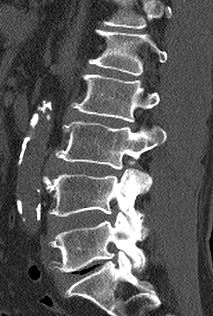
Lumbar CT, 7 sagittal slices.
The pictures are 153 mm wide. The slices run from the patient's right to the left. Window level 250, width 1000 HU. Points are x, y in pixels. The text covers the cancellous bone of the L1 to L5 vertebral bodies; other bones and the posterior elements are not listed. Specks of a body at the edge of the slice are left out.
Image 1, 12 mm right of the midline: L1 vertebral body at (119, 60); L2 vertebral body at (111, 97); L3 vertebral body at (91, 142); L4 vertebral body at (75, 193); L5 vertebral body at (81, 245).
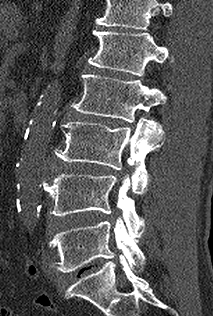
Image 2, 8 mm right of the midline: L1 vertebral body at (120, 51); L2 vertebral body at (111, 97); L3 vertebral body at (88, 142); L4 vertebral body at (74, 192); L5 vertebral body at (78, 245).
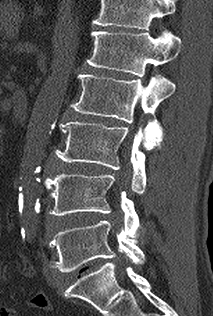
Image 3, 4 mm right of the midline: L1 vertebral body at (128, 52); L2 vertebral body at (108, 97); L3 vertebral body at (88, 142); L4 vertebral body at (74, 192); L5 vertebral body at (76, 245).
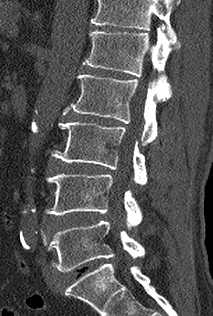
Image 4, near the midline: L1 vertebral body at (121, 51); L2 vertebral body at (106, 97); L3 vertebral body at (88, 142); L4 vertebral body at (76, 192); L5 vertebral body at (76, 245).
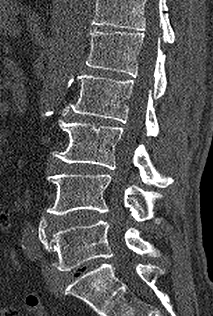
Image 5, 4 mm left of the midline: L1 vertebral body at (117, 51); L2 vertebral body at (104, 97); L3 vertebral body at (88, 144); L4 vertebral body at (75, 191); L5 vertebral body at (77, 244).
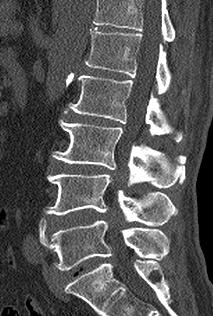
Image 6, 8 mm left of the midline: L1 vertebral body at (114, 51); L2 vertebral body at (102, 97); L3 vertebral body at (94, 145); L4 vertebral body at (76, 191); L5 vertebral body at (75, 244).
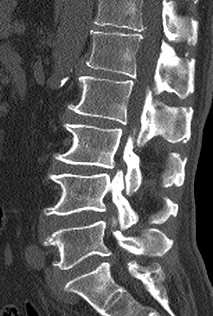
Image 7, 12 mm left of the midline: L1 vertebral body at (113, 52); L2 vertebral body at (107, 99); L3 vertebral body at (93, 145); L4 vertebral body at (79, 192); L5 vertebral body at (76, 243).
- Trabecular attenuation: 140 HU at L1, 150 HU at L2, 150 HU at L3, 140 HU at L4 and 140 HU at L5.
- Lordosis from the top of L1 to the bottom of L5 measures about 20°.
- Inside its endplates, L1 is about 25 mm high at the front, 25 mm centrally and 29 mm at the back.
- Inside its endplates, L4 is about 28 mm high at the front, 22 mm centrally and 25 mm at the back.